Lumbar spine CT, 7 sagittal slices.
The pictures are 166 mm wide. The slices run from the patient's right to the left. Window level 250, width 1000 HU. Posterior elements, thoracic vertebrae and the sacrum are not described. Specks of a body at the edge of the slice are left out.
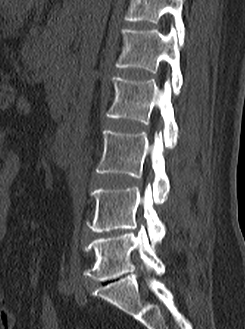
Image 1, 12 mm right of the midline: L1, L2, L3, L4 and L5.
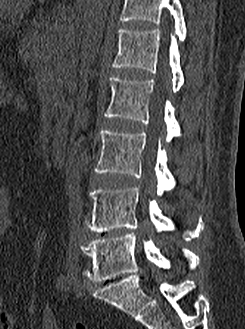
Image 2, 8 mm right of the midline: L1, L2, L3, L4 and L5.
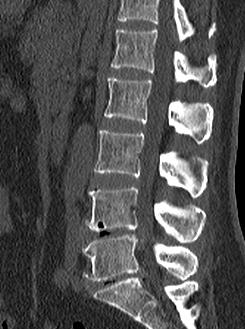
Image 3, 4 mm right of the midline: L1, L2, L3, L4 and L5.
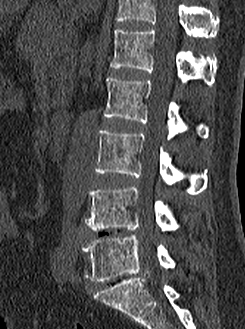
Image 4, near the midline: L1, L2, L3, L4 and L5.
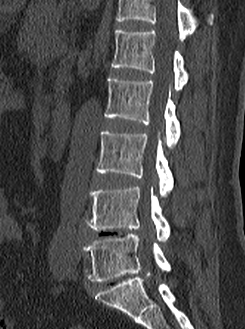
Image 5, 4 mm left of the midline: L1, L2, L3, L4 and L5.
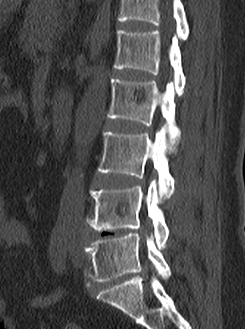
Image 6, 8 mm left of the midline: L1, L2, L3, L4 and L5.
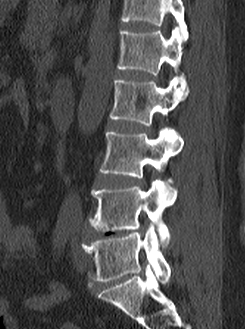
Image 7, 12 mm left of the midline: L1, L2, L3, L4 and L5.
Trabecular attenuation: 180 HU at L1, 170 HU at L2, 170 HU at L3, 170 HU at L4 and 190 HU at L5. The angle between the upper endplate of L1 and the lower endplate of L5 is about 15°. Inside its endplates, L4 is about 24 mm high at the front, 22 mm centrally and 26 mm at the back. Inside its endplates, L2 is about 26 mm high at the front, 24 mm centrally and 26 mm at the back.